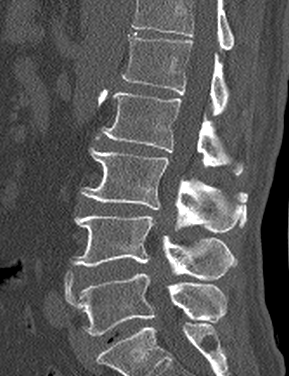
CT of the lumbar spine, sagittal slice.
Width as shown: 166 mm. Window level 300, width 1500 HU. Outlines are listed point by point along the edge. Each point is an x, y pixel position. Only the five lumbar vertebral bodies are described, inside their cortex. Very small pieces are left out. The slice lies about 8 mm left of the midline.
- The slice cuts through L1, L2, L3, L4 and L5.
- Trabecular attenuation: 150 HU at L1, 140 HU at L2, 170 HU at L3, 160 HU at L4 and 120 HU at L5.
The L1 vertebral body is at outline (132, 37) (148, 41) (159, 39) (190, 42) (187, 60) (182, 67) (182, 91) (126, 79) (126, 71) (131, 63).
The L2 vertebral body is at outline (120, 93) (165, 101) (178, 99) (177, 114) (170, 126) (169, 151) (108, 135) (118, 122).
Position of the L3 vertebral body: outline (98, 154) (164, 159) (165, 166) (155, 190) (158, 207) (153, 208) (141, 201) (99, 199) (88, 195) (87, 189) (100, 189) (107, 175) (105, 165) (97, 158).
Position of the L4 vertebral body: outline (89, 218) (149, 218) (149, 229) (141, 243) (146, 259) (123, 255) (84, 264) (92, 238) (92, 232) (85, 225).
L5 vertebral body: outline (139, 276) (147, 278) (142, 297) (152, 316) (132, 315) (92, 335) (93, 320) (83, 304) (83, 293) (93, 286) (132, 281).